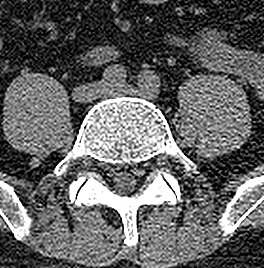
Lumbar CT, transverse slice.
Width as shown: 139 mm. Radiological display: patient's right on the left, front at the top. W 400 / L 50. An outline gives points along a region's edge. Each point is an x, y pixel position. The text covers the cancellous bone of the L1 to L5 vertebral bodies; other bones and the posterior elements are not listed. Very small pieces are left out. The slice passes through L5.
Findings: The L5 vertebral body is shown. The cancellous bone of L5 covers about 12.0 cm² here. Mean attenuation inside L5: about 150 HU.
The L5 vertebral body is at outline 120,100 144,102 157,111 174,147 145,159 119,161 77,151 90,114 106,102.